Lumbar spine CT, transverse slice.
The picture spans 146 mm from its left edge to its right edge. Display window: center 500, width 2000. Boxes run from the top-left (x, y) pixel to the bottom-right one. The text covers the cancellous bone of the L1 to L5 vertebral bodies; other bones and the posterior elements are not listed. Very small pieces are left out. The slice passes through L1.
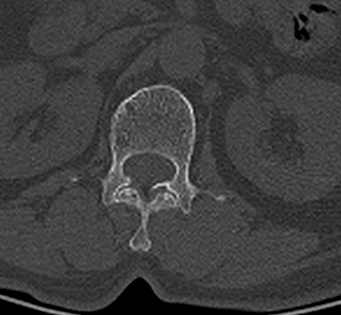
The L1 vertebral body is shown. The cancellous bone of L1 covers about 8.4 cm² here. Trabecular attenuation at L1 is about 90 HU.
L1 body: box (113, 88) to (193, 165).